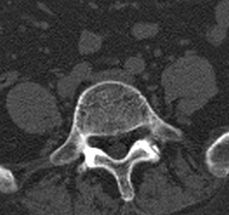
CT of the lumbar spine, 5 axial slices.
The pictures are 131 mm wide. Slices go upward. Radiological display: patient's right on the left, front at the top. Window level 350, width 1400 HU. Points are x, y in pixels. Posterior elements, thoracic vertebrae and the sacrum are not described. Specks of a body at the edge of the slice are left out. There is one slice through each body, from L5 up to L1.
Image 1, axial: body of L5 at (109, 107).
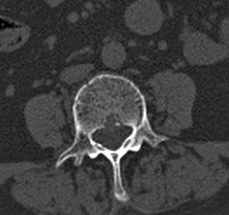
Image 2, axial: body of L4 at (105, 96).
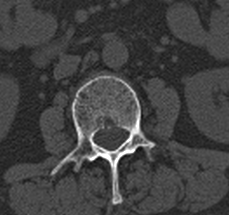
Image 3, axial: body of L3 at (105, 98).
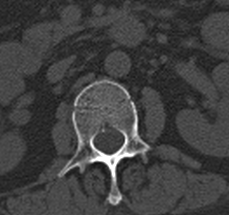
Image 4, axial: body of L2 at (104, 102).
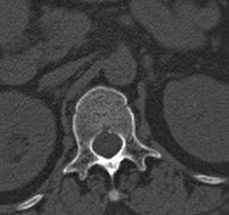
Image 5, axial: body of L1 at (101, 107).
- Trabecular attenuation: 140 HU at L1, 140 HU at L2, 130 HU at L3, 120 HU at L4 and 130 HU at L5.